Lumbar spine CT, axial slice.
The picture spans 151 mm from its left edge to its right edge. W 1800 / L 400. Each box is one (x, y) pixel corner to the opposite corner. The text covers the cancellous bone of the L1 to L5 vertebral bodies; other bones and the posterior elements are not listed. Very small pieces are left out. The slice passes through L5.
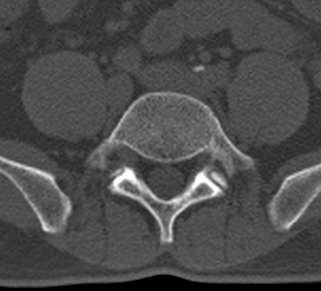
The L5 vertebral body is shown. Cross-sectional area of the cancellous bone of L5: about 11.2 cm².
{"L5 vertebral body": "box (113, 95) to (227, 159)"}